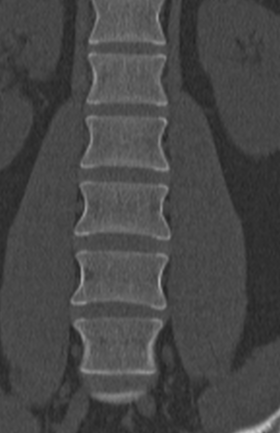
Lumbar spine CT, coronal slice.
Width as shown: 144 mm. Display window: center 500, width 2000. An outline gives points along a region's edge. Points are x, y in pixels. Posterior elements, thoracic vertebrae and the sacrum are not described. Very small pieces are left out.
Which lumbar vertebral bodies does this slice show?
L1, L2, L3, L4 and L5.
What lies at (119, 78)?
The L1 body.
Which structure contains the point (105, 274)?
The L4 body.
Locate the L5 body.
Outline 116,317 145,317 159,322 149,349 153,369 148,372 93,372 83,369 88,345 77,322.
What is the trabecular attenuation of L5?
The cancellous bone of L5 measures about 180 HU.